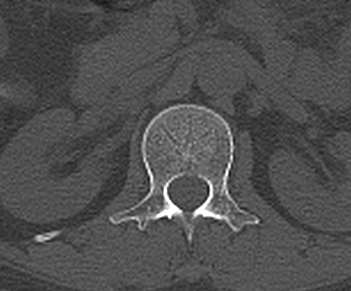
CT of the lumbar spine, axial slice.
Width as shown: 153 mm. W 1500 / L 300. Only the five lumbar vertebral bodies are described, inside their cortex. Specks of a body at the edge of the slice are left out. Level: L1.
The L1 vertebral body is shown. It measures about 38 mm across and 35 mm from front to back on this slice.